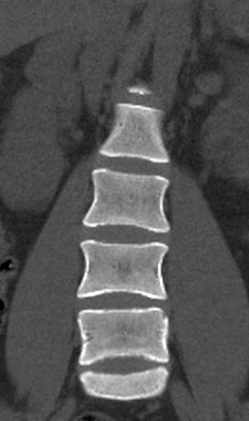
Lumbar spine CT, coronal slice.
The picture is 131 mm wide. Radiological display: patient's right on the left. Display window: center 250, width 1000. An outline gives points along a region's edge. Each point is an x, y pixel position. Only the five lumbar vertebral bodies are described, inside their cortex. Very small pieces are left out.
The slice shows the L2, L3, L4 and L5 vertebral bodies. Trabecular attenuation: 270 HU at L2, 260 HU at L3, 260 HU at L4 and 270 HU at L5.
L2 vertebral body: outline 126,106 143,107 153,113 151,124 166,158 120,157 103,151 122,127 122,112.
L3 vertebral body: outline 98,170 133,177 165,179 161,213 167,229 158,231 141,225 88,224 87,217 97,198 95,172.
The L4 vertebral body is at outline 84,242 165,246 157,265 164,298 129,289 104,289 81,296 88,271.
L5 vertebral body: outline 150,310 158,310 165,320 163,345 166,359 156,359 144,352 113,353 104,350 103,356 83,362 87,344 81,323 83,312.